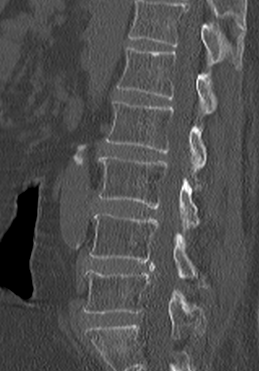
Lumbar CT, sagittal slice.
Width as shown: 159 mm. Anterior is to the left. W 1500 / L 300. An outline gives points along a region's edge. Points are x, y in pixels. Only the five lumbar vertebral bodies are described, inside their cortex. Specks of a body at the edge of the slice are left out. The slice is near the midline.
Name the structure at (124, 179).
The L3 body.
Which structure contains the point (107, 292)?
The L5 body.
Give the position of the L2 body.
Outline (114, 102) (129, 107) (151, 109) (169, 107) (171, 110) (169, 120) (159, 127) (166, 149) (161, 151) (151, 146) (111, 143) (109, 136) (113, 132) (117, 118).
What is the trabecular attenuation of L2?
Mean attenuation inside L2: about 50 HU.
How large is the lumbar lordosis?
The angle from the top of L1 to the bottom of L5 measures less than 10°.